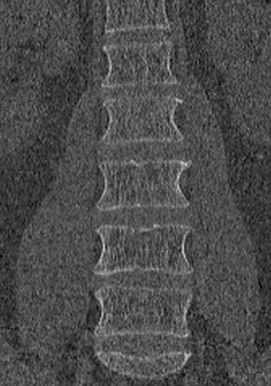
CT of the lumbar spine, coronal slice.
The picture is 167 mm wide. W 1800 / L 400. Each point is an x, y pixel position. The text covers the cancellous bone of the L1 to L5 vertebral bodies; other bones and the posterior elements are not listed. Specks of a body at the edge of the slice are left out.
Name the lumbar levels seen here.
L1, L2, L3, L4 and L5.
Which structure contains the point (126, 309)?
The L5 body.
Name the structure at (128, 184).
The L3 body.
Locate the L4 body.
(160, 248).
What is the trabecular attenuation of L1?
Mean attenuation inside L1: about 70 HU.